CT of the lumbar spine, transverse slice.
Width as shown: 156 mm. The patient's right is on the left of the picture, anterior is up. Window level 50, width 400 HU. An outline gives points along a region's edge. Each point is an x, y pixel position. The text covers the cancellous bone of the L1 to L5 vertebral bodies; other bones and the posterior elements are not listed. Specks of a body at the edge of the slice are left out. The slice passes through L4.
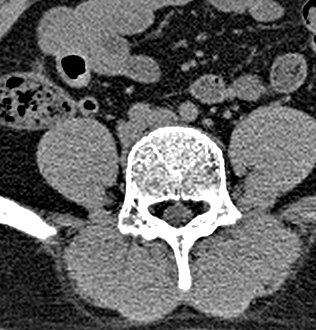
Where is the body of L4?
Outline 161,130 191,130 217,148 223,162 221,198 166,197 133,205 132,151.
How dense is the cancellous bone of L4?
The cancellous bone of L4 measures about 160 HU.